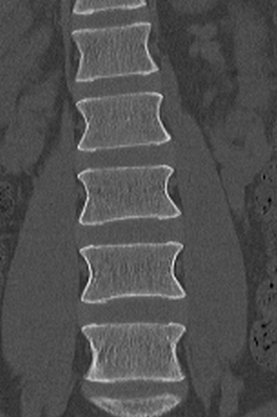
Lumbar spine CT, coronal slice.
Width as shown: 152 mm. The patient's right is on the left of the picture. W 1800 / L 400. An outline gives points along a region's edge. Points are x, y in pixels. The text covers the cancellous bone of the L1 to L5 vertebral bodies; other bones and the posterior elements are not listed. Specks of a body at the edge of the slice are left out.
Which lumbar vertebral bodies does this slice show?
L1, L2, L3, L4 and L5.
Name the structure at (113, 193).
The L3 vertebral body.
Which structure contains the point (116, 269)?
The L4 vertebral body.
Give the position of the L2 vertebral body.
Outline 149,91 160,96 157,114 167,141 80,150 87,122 78,103.
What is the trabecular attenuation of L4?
Mean attenuation inside L4: about 160 HU.